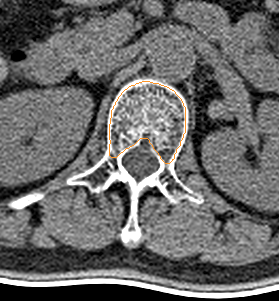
Lumbar spine CT, axial slice, with colored outlines.
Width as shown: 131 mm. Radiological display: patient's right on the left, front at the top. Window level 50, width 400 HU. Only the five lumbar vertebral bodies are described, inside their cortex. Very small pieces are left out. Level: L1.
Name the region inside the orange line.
The cancellous bone of the L1 vertebral body. Mean attenuation inside L1: about 90 HU.